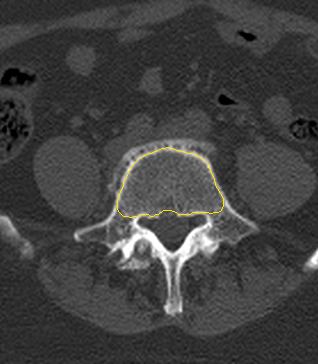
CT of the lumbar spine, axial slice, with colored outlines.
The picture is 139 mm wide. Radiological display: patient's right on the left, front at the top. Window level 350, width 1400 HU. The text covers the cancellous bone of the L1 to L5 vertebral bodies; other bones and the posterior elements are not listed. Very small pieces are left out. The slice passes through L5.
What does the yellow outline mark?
The cancellous bone of the L5 body.